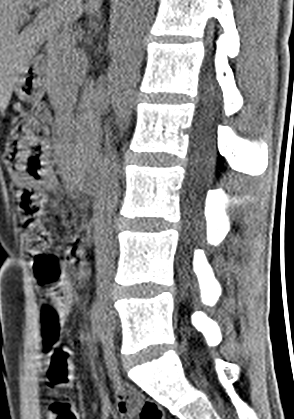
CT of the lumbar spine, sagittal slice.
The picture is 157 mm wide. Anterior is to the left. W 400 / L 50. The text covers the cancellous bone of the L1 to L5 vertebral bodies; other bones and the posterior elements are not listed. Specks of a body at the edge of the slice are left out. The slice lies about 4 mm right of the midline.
- The slice cuts through L1, L2, L3, L4 and L5.
- The cancellous bone measures about 230 HU at L1, 220 HU at L2, 240 HU at L3 and 240 HU at L4.
- The angle between the upper endplate of L1 and the lower endplate of L5 is about 15°.